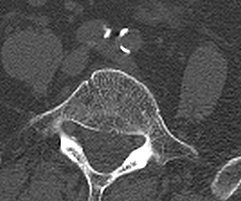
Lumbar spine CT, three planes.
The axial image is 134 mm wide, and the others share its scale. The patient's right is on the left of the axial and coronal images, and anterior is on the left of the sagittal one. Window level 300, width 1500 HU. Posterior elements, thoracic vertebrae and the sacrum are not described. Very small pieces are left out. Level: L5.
Image 1, axial: L5, about 120 HU.
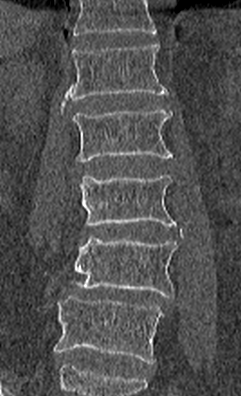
Image 2, coronal: L1, L2, L3, L4 and L5.
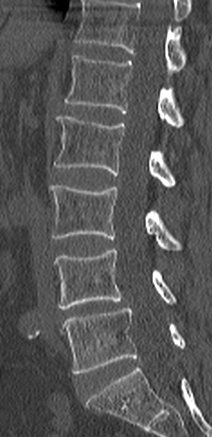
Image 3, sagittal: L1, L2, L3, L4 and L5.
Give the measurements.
Summary: Trabecular attenuation: 70 HU at L1, 60 HU at L2, 80 HU at L3, 100 HU at L4 and 110 HU at L5. Lordosis from the top of L1 to the bottom of L5 measures about 30°. In the coronal plane L1 and L5 are tilted about 12° against each other. Heights of L5 within the cortex: about 30 mm anterior, 25 mm central, 24 mm posterior. Inside its endplates, L1 is about 27 mm high at the front, 24 mm centrally and 26 mm at the back.